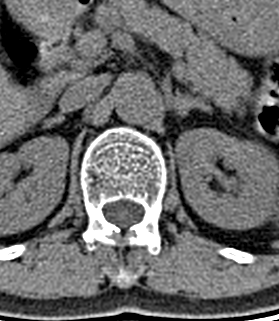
Lumbar spine CT, transverse slice.
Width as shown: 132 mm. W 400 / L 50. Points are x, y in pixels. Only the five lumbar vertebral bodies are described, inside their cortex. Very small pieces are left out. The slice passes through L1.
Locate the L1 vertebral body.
(121, 163).
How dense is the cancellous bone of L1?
Trabecular attenuation at L1 is about 80 HU.